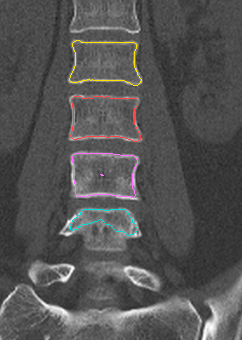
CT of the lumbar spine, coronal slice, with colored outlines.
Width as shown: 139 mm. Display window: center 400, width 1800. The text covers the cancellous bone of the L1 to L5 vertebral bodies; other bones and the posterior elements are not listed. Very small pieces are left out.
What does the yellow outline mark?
The L1 vertebral body.
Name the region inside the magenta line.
The L3 vertebral body.
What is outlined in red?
The L2 vertebral body.
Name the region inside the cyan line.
The L4 vertebral body.